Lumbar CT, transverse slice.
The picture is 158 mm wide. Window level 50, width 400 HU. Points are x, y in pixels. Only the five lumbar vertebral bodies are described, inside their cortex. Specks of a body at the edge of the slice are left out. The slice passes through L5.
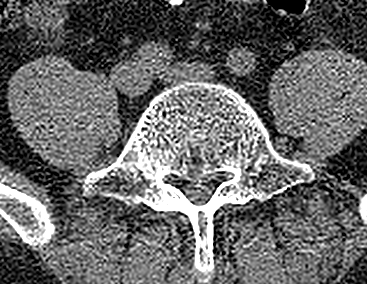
The L5 vertebral body is at (213, 123).
The slice cuts through the L5 vertebral body. The cancellous bone of L5 covers about 17.8 cm² here.